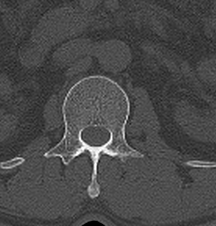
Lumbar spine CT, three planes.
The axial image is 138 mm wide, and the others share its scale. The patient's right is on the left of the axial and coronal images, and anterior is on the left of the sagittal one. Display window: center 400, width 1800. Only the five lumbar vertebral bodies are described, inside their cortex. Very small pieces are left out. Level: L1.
Image 1, axial: L1, about 150 HU.
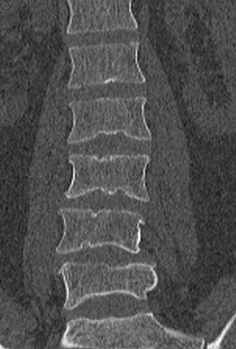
Image 2, coronal: L1, L2, L3, L4 and L5.
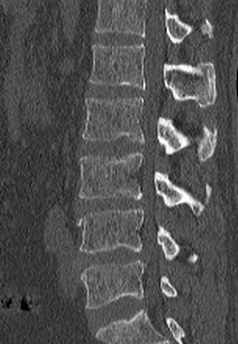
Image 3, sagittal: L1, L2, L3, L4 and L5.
Trabecular attenuation: 160 HU at L1, 150 HU at L2, 140 HU at L3, 150 HU at L4 and 160 HU at L5. Lordosis from the top of L1 to the bottom of L5 measures about 15°. Inside its endplates, L1 is about 25 mm high at the front, 23 mm centrally and 28 mm at the back. Heights of L5 within the cortex: about 26 mm anterior, 17 mm central, 22 mm posterior.